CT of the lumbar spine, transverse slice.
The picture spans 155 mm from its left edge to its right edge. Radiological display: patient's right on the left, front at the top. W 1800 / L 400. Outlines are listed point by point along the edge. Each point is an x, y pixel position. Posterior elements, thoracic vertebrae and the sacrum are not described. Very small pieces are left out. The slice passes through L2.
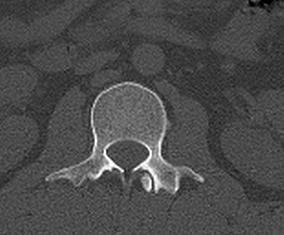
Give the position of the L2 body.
Outline 122,84 142,87 161,102 165,125 157,148 128,137 104,148 97,146 95,104 100,95.
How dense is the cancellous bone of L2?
Trabecular attenuation at L2 is about 240 HU.